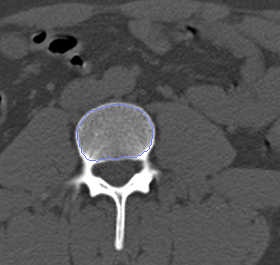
Lumbar CT, transverse slice, with outlines drawn in.
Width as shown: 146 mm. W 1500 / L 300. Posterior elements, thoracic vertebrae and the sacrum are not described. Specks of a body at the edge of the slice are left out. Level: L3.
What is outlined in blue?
The L3 vertebral body. Trabecular attenuation at L3 is about 300 HU.